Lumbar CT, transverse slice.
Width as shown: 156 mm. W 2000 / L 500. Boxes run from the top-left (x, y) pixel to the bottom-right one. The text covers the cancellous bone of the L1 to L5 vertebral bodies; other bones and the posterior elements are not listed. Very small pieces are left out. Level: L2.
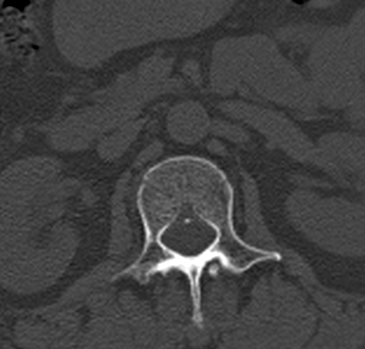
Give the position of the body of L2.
Box (139, 158) to (230, 233).
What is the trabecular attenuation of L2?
The cancellous bone of L2 measures about 140 HU.